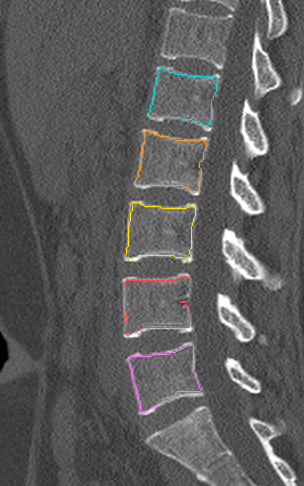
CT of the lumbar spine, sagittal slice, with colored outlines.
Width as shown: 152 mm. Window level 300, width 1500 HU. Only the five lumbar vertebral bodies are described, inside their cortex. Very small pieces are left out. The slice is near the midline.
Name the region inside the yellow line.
The cancellous bone of the body of L3. Mean attenuation inside L3: about 150 HU.
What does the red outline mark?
The body of L4.
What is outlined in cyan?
The cancellous bone of the body of L1.
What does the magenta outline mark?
The body of L5. Trabecular attenuation at L5 is about 170 HU.
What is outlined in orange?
The body of L2. Mean attenuation inside L2: about 170 HU.